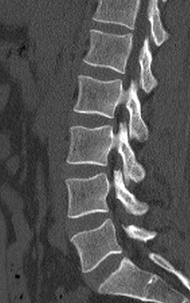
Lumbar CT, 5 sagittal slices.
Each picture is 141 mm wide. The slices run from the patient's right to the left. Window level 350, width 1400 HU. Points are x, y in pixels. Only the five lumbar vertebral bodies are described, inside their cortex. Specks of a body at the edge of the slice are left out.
Image 1, 12 mm right of the midline: L1 body at (110, 51); L2 body at (100, 97); L3 body at (87, 145); L4 body at (86, 195); L5 body at (94, 245).
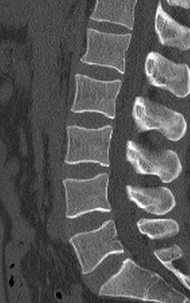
Image 2, 6 mm right of the midline: L1 body at (102, 48); L2 body at (91, 95); L3 body at (84, 145); L4 body at (82, 195); L5 body at (91, 248).
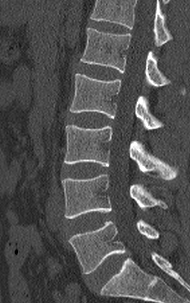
Image 3, near the midline: L1 body at (102, 48); L2 body at (90, 95); L3 body at (82, 145); L4 body at (81, 195); L5 body at (91, 248).
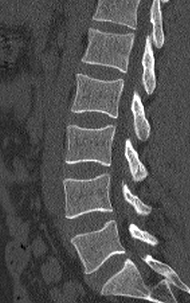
Image 4, 6 mm left of the midline: L1 body at (104, 48); L2 body at (91, 95); L3 body at (84, 145); L4 body at (81, 195); L5 body at (94, 248).
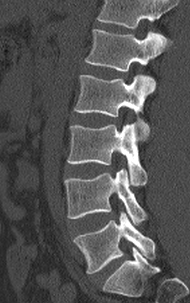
Image 5, 12 mm left of the midline: L1 body at (115, 51); L2 body at (96, 95); L3 body at (87, 145); L4 body at (83, 195); L5 body at (100, 247).
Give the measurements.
Summary: Trabecular attenuation: 200 HU at L1, 200 HU at L2, 200 HU at L3, 210 HU at L4 and 210 HU at L5. The angle between the upper endplate of L1 and the lower endplate of L5 is about 45°. Heights of L5 within the cortex: about 28 mm anterior, 16 mm central, 22 mm posterior. Heights of L3 within the cortex: about 26 mm anterior, 21 mm central, 26 mm posterior.